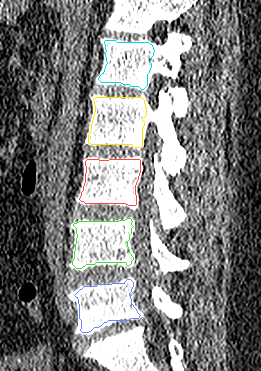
CT of the lumbar spine, sagittal slice, with colored outlines.
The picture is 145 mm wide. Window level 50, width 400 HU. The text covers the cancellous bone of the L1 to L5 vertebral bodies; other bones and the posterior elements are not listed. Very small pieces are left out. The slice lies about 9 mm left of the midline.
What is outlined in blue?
The cancellous bone of the L5 body.
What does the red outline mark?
The L3 body.
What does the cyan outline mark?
The L1 body.
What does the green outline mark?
The L4 body. The cancellous bone of L4 measures about 240 HU.
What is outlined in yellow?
The L2 body. Trabecular attenuation at L2 is about 220 HU.